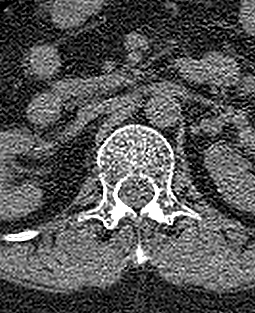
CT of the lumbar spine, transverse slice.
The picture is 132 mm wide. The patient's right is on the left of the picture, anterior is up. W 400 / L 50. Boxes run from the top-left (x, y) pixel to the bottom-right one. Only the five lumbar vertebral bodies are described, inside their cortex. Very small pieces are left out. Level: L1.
The L1 vertebral body is shown. Here it is about 37 mm across and 32 mm from front to back. Mean attenuation inside L1: about 80 HU.
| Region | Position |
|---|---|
| body of L1 | box (100, 127) to (171, 189) |